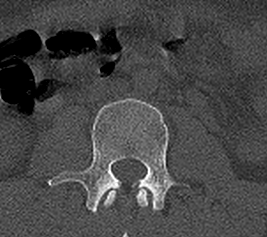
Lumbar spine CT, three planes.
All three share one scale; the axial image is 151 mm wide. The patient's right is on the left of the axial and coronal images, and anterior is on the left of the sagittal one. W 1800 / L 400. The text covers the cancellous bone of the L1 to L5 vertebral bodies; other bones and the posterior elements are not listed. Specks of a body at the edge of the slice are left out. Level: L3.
Image 1, axial: L3, about 220 HU.
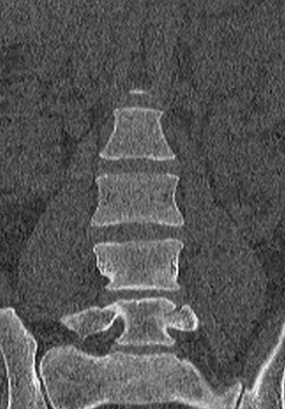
Image 2, coronal: L2, L3, L4 and L5.
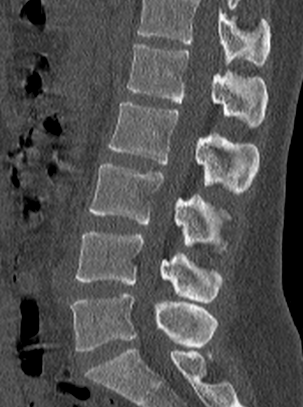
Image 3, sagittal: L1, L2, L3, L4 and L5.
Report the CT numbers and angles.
Trabecular attenuation: 240 HU at L1, 250 HU at L2, 250 HU at L3, 250 HU at L4 and 260 HU at L5. The angle between the upper endplate of L1 and the lower endplate of L5 is about 25°. Heights of L2 within the cortex: about 28 mm anterior, 26 mm central, 30 mm posterior. Heights of L1 within the cortex: about 27 mm anterior, 25 mm central, 26 mm posterior.